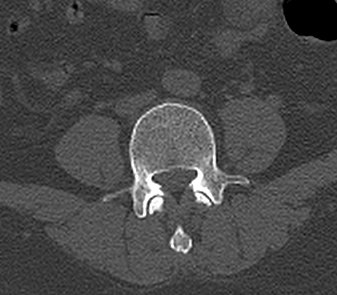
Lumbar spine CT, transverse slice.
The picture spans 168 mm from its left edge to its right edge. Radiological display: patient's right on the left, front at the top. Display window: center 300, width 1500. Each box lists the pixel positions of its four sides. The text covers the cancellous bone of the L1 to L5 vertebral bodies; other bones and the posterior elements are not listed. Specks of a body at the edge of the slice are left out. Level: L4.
Position of the body of L4: box left=131, top=105, right=214, bottom=179.
- The L4 vertebral body is shown.
- The cancellous bone of L4 covers about 11.5 cm² here.
- Trabecular attenuation at L4 is about 200 HU.